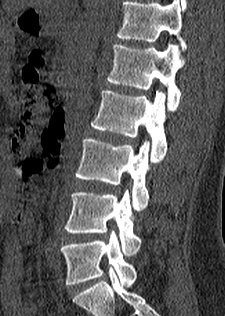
Lumbar CT, 5 sagittal slices.
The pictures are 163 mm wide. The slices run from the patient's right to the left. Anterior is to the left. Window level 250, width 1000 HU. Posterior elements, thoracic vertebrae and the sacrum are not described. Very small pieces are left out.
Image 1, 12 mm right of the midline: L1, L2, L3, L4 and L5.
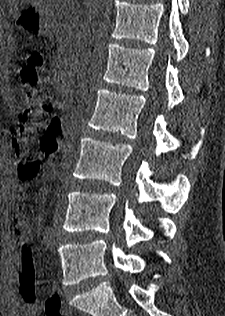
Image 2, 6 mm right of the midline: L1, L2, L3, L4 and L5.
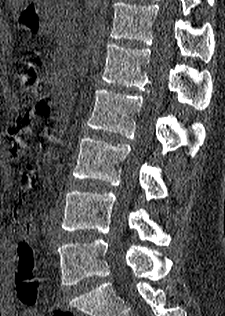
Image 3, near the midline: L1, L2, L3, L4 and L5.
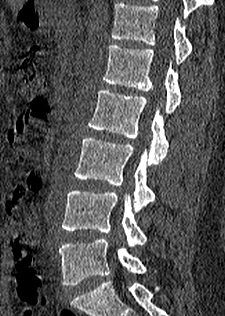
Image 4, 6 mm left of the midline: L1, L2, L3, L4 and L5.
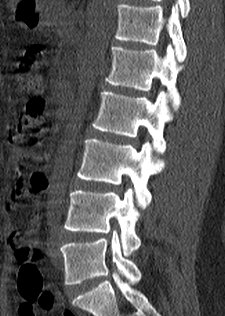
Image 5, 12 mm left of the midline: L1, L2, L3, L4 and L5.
Summary: Trabecular attenuation: 240 HU at L1, 250 HU at L2, 250 HU at L3, 250 HU at L4 and 260 HU at L5. Lordosis from the top of L1 to the bottom of L5 measures about 25°. Heights of L1 within the cortex: about 27 mm anterior, 25 mm central, 26 mm posterior. Inside its endplates, L3 is about 28 mm high at the front, 24 mm centrally and 28 mm at the back.